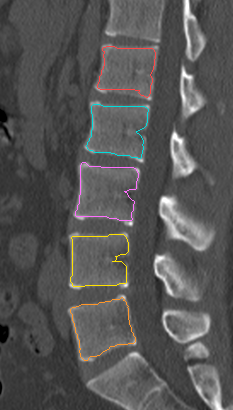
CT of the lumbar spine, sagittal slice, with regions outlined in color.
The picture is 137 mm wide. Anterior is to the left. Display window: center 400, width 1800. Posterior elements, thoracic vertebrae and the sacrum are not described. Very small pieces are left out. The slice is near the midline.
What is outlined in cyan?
The cancellous bone of the body of L2.
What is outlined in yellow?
The cancellous bone of the body of L4. Trabecular attenuation at L4 is about 180 HU.
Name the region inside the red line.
The body of L1.
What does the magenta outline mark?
The body of L3. Mean attenuation inside L3: about 190 HU.
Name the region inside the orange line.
The cancellous bone of the body of L5. Trabecular attenuation at L5 is about 170 HU.